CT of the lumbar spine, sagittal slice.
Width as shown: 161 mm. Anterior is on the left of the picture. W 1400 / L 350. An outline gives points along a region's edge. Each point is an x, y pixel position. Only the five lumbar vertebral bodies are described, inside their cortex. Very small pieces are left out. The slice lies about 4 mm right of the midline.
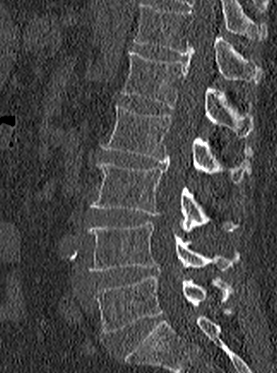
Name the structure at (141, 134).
The body of L2.
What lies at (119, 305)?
The body of L5.
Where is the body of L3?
Outline (101, 164) (133, 171) (158, 169) (159, 180) (154, 188) (156, 214) (130, 207) (96, 207) (108, 180).
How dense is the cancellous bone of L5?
Mean attenuation inside L5: about 100 HU.
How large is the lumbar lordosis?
The angle between the upper endplate of L1 and the lower endplate of L5 is about 30°.